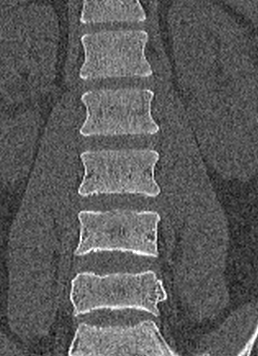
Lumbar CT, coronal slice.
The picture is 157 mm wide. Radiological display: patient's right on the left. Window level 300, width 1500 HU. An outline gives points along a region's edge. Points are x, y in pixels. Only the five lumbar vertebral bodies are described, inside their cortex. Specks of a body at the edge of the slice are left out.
Lumbar vertebral bodies on this slice: L1, L2, L3, L4 and L5. Trabecular attenuation: 260 HU at L1, 230 HU at L2, 250 HU at L3, 280 HU at L4 and 220 HU at L5.
Position of the L1 body: outline (116, 31) (147, 35) (143, 55) (152, 73) (82, 78) (85, 63) (82, 35) (120, 33).
Position of the L2 body: outline (101, 90) (147, 90) (151, 94) (149, 116) (156, 131) (83, 134) (83, 126) (91, 115) (82, 97) (92, 91).
L3 body: outline (105, 150) (153, 152) (157, 158) (152, 167) (152, 177) (158, 192) (155, 195) (145, 192) (80, 193) (86, 174) (83, 154).
The L4 body is at outline (84, 211) (155, 214) (155, 254) (133, 249) (90, 249) (77, 255) (82, 240) (80, 215), leaving out outline (113, 228) (121, 228) (121, 235) (115, 236).
Position of the L5 body: outline (150, 271) (164, 290) (164, 296) (155, 304) (159, 314) (140, 305) (99, 305) (76, 314) (72, 290) (79, 273) (93, 277) (139, 277).